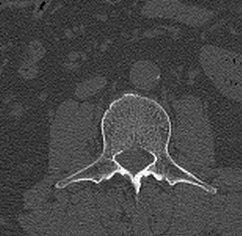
CT of the lumbar spine, three planes.
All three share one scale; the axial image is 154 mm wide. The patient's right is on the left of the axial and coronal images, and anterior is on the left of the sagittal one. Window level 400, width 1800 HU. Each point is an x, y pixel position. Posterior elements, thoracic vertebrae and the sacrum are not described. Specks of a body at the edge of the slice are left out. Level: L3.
Image 1, axial: body of L3 at (132, 119).
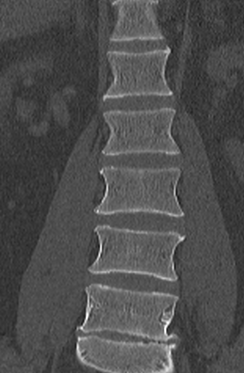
Image 2, coronal: body of L1 at (136, 74); body of L2 at (131, 131); body of L3 at (127, 190); body of L4 at (148, 252); body of L5 at (147, 313).
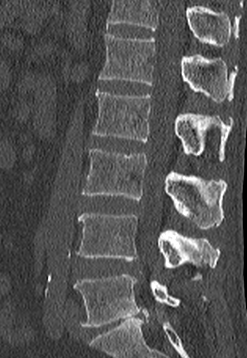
Image 3, sagittal: body of L1 at (126, 57); body of L2 at (126, 116); body of L3 at (114, 174); body of L4 at (106, 235); body of L5 at (107, 298).
The cancellous bone measures about 180 HU at L1, 160 HU at L2, 160 HU at L3, 160 HU at L4 and 190 HU at L5. Lordosis from the top of L1 to the bottom of L5 measures about 20°. Inside its endplates, L4 is about 26 mm high at the front, 25 mm centrally and 26 mm at the back. Inside its endplates, L5 is about 30 mm high at the front, 25 mm centrally and 24 mm at the back.